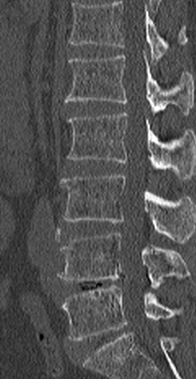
CT of the lumbar spine, sagittal slice.
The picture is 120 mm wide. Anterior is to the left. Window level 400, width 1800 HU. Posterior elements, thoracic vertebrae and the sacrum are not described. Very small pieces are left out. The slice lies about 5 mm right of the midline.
Lumbar vertebral bodies on this slice: L1, L2, L3, L4 and L5. The angle between the upper endplate of L1 and the lower endplate of L5 is about 15°. Inside its endplates, L2 is about 25 mm high at the front, 24 mm centrally and 28 mm at the back.